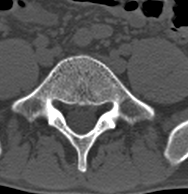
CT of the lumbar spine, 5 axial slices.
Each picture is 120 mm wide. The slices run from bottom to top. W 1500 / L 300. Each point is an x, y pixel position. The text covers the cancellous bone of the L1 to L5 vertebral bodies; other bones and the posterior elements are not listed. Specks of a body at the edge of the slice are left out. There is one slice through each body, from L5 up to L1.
Image 1, axial: L5 vertebral body at (78, 79).
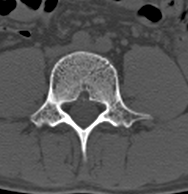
Image 2, axial: L4 vertebral body at (82, 70).
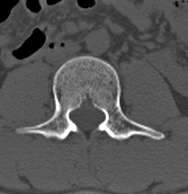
Image 3, axial: L3 vertebral body at (85, 76).
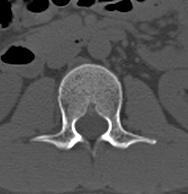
Image 4, axial: L2 vertebral body at (88, 85).
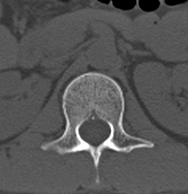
Image 5, axial: L1 vertebral body at (92, 93).
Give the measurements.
Summary: Trabecular attenuation: 220 HU at L1, 220 HU at L2, 220 HU at L3, 230 HU at L4 and 230 HU at L5.